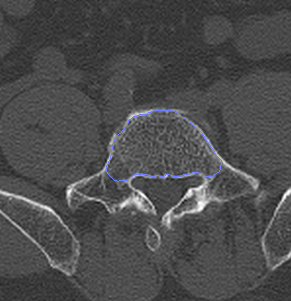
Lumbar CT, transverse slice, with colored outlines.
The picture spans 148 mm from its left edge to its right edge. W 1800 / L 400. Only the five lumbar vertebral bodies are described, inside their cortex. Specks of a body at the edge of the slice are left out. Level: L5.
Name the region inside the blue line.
The L5 body. Trabecular attenuation at L5 is about 100 HU.